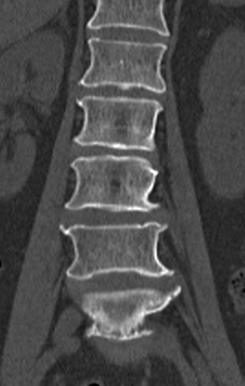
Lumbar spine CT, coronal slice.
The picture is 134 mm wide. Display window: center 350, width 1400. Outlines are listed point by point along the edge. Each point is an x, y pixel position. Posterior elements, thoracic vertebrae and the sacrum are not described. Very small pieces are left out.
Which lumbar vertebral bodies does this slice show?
L1, L2, L3, L4 and L5.
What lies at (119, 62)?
The L1 vertebral body.
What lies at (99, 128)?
The L2 vertebral body.
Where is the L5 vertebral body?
Outline 136,292 155,294 160,306 151,312 142,311 138,313 123,326 122,330 133,334 131,337 122,338 101,334 103,331 111,332 113,327 107,323 101,313 93,315 89,311 87,308 89,298.
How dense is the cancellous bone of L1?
Trabecular attenuation at L1 is about 170 HU.